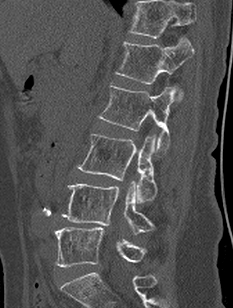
Lumbar CT, 5 sagittal slices.
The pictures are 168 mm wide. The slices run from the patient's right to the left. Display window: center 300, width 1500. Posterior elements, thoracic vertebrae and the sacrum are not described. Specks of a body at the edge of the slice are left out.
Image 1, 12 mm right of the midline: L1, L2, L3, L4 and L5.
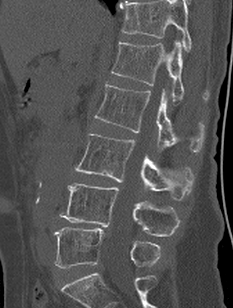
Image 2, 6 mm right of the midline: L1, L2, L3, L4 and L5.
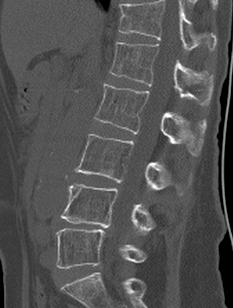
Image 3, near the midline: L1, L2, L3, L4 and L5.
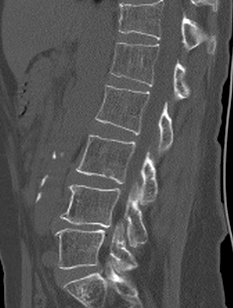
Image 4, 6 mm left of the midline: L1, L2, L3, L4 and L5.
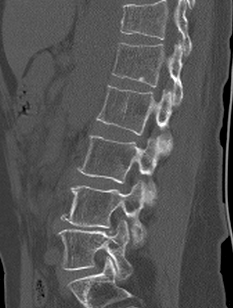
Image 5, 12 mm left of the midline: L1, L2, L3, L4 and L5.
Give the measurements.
Summary: Trabecular attenuation: 80 HU at L1, 70 HU at L2, 60 HU at L3, 60 HU at L4 and 80 HU at L5. The angle between the upper endplate of L1 and the lower endplate of L5 is about 10°. Inside its endplates, L2 is about 25 mm high at the front, 24 mm centrally and 28 mm at the back. Heights of L3 within the cortex: about 26 mm anterior, 24 mm central, 27 mm posterior.